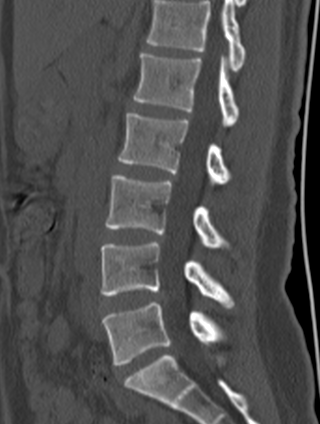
Lumbar spine CT, sagittal slice.
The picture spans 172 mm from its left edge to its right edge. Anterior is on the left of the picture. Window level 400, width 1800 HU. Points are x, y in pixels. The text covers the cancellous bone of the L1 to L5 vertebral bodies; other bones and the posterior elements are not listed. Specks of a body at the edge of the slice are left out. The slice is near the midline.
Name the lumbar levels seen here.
L1, L2, L3, L4 and L5.
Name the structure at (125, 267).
The L4 body.
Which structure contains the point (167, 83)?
The L1 body.
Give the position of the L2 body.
(149, 144).
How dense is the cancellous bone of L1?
The cancellous bone of L1 measures about 220 HU.